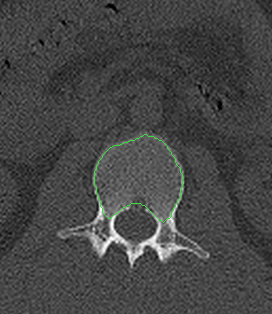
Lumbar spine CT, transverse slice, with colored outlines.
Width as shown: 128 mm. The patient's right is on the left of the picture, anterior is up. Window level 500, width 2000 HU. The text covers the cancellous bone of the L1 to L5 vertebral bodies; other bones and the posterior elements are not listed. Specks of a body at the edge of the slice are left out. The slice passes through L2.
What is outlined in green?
The L2 vertebral body. Trabecular attenuation at L2 is about 200 HU.